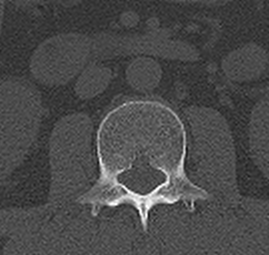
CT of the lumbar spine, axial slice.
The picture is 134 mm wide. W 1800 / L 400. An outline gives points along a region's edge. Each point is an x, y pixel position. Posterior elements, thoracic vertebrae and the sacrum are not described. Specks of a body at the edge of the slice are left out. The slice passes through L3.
- The L3 vertebral body is shown.
- The cancellous bone of L3 covers about 11.5 cm² here.
- Mean attenuation inside L3: about 140 HU.
Body of L3: outline 134,102 156,103 176,116 185,134 177,171 159,169 146,155 139,155 129,168 105,172 98,149 100,128 110,114.